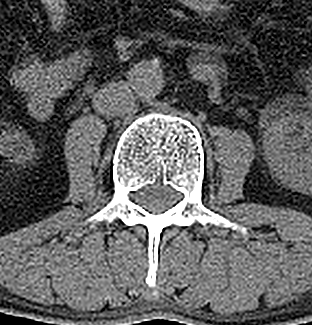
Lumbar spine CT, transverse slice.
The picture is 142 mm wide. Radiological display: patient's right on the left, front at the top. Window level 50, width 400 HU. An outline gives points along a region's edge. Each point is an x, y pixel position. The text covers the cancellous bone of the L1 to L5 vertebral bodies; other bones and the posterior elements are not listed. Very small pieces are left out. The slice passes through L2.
The slice cuts through the L2 vertebral body. Cross-sectional area of the cancellous bone of L2: about 10.2 cm².
Position of the L2 vertebral body: outline 147,117 181,119 196,132 202,173 194,193 160,176 135,189 118,188 119,145 125,132.